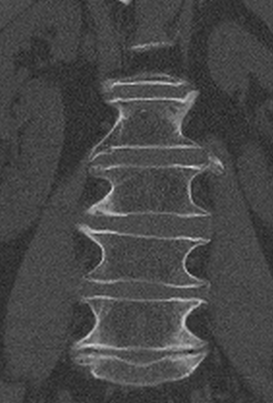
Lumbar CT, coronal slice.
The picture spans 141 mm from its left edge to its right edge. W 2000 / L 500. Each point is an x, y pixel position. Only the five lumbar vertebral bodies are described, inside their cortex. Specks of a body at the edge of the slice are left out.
The L1 body is at (165, 80).
The L2 body appears in 2 pieces: (107, 147); (147, 123).
The L3 body is at (163, 189).
The L4 body is at (156, 259).
The L5 body is at (142, 323).
Findings: The slice shows the L1, L2, L3, L4 and L5 vertebral bodies.